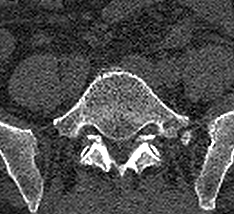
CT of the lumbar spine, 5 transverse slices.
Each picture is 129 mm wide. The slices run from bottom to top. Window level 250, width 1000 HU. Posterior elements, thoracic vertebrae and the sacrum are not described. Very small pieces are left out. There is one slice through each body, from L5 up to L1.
Image 1, axial: L5, about 180 HU.
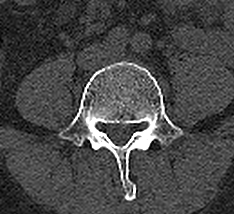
Image 2, axial: L4, about 170 HU.
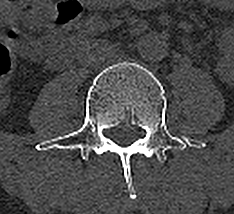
Image 3, axial: L3, about 160 HU.
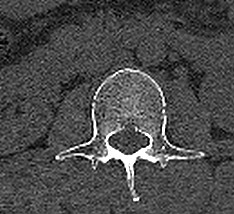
Image 4, axial: L2, about 170 HU.
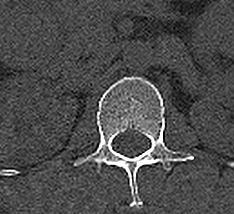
Image 5, axial: L1, about 190 HU.
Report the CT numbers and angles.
The cancellous bone measures about 160 HU at L1, 150 HU at L2, 150 HU at L3, 150 HU at L4 and 160 HU at L5.